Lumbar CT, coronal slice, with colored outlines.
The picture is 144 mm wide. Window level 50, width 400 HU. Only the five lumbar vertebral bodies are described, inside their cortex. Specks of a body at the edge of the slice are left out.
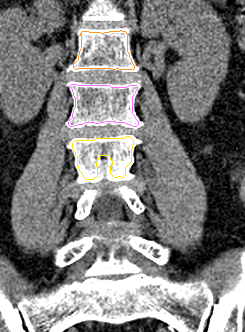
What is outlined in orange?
The cancellous bone of the L1 vertebral body. The cancellous bone of L1 measures about 120 HU.
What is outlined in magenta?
The cancellous bone of the L2 vertebral body.
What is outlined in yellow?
The cancellous bone of the L3 vertebral body.